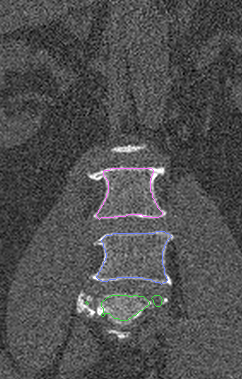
Lumbar spine CT, coronal slice, with colored outlines.
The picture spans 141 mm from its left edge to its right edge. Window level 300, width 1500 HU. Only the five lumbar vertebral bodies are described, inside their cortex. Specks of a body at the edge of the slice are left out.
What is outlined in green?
The cancellous bone of the L5 vertebral body.
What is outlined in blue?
The L4 vertebral body.
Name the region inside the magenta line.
The L3 vertebral body.